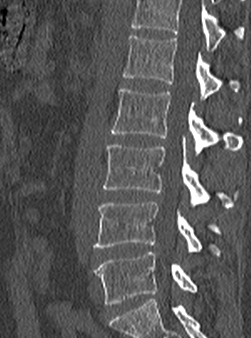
CT of the lumbar spine, sagittal slice.
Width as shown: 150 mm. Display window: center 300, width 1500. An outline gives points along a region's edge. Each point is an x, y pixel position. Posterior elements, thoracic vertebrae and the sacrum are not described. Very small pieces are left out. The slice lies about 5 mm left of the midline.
The slice shows the L1, L2, L3, L4 and L5 vertebral bodies. The cancellous bone measures about 160 HU at L1, 130 HU at L2, 130 HU at L3, 120 HU at L4 and 120 HU at L5. Lordosis from the top of L1 to the bottom of L5 measures about 20°.
{"body of L1": "outline 131,37 148,41 174,41 170,82 160,78 125,76 132,53", "body of L2": "outline 122,90 140,95 169,96 164,114 163,137 114,133 122,108", "body of L3": "outline 112,145 161,148 162,162 152,170 159,178 159,190 107,190", "body of L4": "outline 107,204 155,204 157,210 149,225 152,242 124,241 102,247 102,207", "body of L5": "outline 150,254 155,291 142,292 107,304 103,275 97,272 104,264 114,260 138,259"}